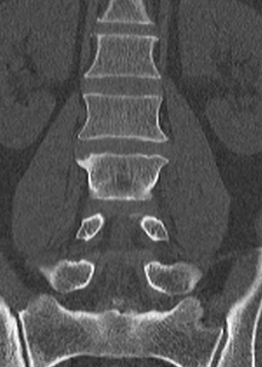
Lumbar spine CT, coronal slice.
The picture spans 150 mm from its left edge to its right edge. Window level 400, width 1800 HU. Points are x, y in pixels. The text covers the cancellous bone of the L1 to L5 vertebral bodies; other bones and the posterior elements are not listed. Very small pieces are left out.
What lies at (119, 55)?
The L1 body.
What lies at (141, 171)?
The L3 body.
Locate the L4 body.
(93, 225); (149, 225).